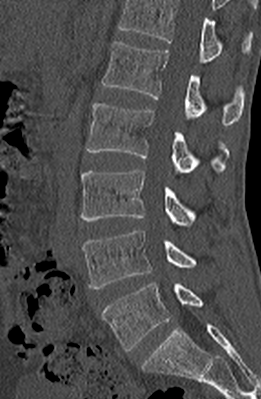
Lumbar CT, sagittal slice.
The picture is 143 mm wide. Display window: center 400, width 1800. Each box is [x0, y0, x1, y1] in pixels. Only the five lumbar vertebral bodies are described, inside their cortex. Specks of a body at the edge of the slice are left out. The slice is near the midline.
L1 body: box [103, 43, 167, 96].
Position of the L2 body: box [88, 107, 152, 156].
The L3 body is at box [83, 171, 144, 218].
L4 body: box [84, 231, 149, 288].
L5 body: box [103, 285, 171, 349].
Findings: The slice cuts through L1, L2, L3, L4 and L5. Inside its endplates, L1 is about 24 mm high at the front, 22 mm centrally and 26 mm at the back.